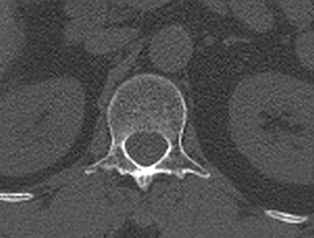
Lumbar CT, transverse slice.
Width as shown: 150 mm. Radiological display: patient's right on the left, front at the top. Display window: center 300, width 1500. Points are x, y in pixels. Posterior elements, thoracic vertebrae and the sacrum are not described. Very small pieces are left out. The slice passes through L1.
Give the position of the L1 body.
(147, 103).
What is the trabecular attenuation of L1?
Trabecular attenuation at L1 is about 100 HU.